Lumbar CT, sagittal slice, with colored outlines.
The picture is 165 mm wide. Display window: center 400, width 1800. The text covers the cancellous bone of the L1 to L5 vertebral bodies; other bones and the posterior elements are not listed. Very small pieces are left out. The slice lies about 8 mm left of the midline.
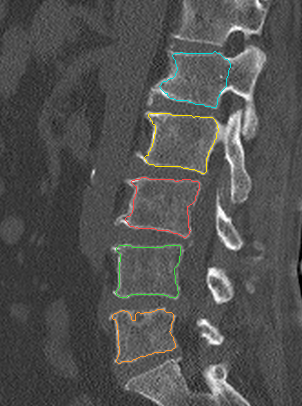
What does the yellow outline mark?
The L2 vertebral body. The cancellous bone of L2 measures about 160 HU.
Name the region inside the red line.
The L3 vertebral body.
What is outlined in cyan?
The L1 vertebral body.
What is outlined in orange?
The L5 vertebral body. The cancellous bone of L5 measures about 170 HU.
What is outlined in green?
The cancellous bone of the L4 vertebral body. The cancellous bone of L4 measures about 130 HU.